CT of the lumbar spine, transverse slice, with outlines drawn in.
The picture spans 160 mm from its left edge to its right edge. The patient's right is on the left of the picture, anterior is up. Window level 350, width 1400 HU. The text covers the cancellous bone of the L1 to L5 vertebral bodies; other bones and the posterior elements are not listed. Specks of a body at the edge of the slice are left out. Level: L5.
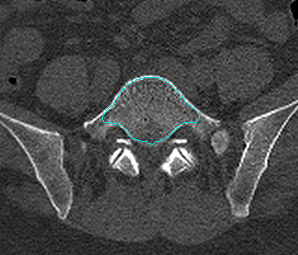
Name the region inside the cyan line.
The cancellous bone of the body of L5. The cancellous bone of L5 measures about 180 HU.